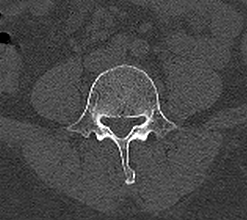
Lumbar spine CT, three planes.
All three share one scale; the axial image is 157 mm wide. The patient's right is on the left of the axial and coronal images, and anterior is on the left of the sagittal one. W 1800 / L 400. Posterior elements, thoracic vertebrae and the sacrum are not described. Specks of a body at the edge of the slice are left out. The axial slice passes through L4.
Image 1, axial: L4, about 170 HU.
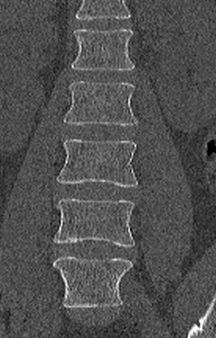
Image 2, coronal: L1, L2, L3, L4 and L5.
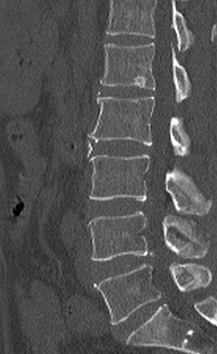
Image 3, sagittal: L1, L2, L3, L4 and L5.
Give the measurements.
Summary: The cancellous bone measures about 160 HU at L1, 150 HU at L2, 150 HU at L3, 150 HU at L4 and 160 HU at L5. The angle between the upper endplate of L1 and the lower endplate of L5 is about 35°. Inside its endplates, L4 is about 27 mm high at the front, 23 mm centrally and 26 mm at the back. Inside its endplates, L3 is about 27 mm high at the front, 23 mm centrally and 26 mm at the back.